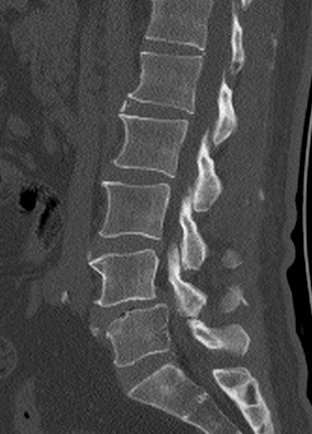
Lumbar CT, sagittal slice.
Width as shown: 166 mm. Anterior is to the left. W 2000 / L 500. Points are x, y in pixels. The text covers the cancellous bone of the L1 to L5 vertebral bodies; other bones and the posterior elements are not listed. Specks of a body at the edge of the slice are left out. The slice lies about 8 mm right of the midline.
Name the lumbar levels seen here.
L1, L2, L3, L4 and L5.
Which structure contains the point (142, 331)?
The body of L5.
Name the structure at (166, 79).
The body of L1.
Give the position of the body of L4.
(126, 276).
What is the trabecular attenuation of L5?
Trabecular attenuation at L5 is about 210 HU.